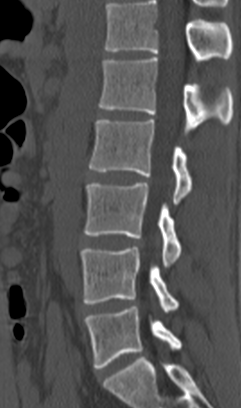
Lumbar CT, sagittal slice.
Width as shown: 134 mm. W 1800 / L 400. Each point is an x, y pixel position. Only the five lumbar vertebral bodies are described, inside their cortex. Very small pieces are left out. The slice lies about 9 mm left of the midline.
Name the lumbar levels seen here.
L1, L2, L3, L4 and L5.
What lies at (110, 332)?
The L5 body.
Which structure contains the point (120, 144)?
The L2 body.
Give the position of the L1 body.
(128, 84).
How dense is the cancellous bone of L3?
Trabecular attenuation at L3 is about 220 HU.